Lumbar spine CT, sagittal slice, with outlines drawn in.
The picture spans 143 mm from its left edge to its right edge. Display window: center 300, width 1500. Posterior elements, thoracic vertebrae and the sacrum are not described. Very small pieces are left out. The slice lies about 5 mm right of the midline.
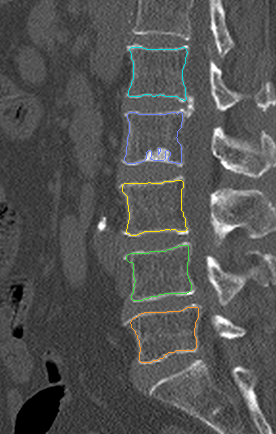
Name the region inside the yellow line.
The cancellous bone of the L3 vertebral body.
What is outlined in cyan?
The L1 vertebral body.
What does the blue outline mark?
The cancellous bone of the L2 vertebral body. Mean attenuation inside L2: about 70 HU.
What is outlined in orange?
The L5 vertebral body. Mean attenuation inside L5: about 60 HU.
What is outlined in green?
The L4 vertebral body.